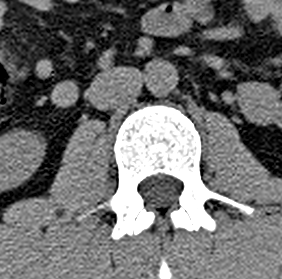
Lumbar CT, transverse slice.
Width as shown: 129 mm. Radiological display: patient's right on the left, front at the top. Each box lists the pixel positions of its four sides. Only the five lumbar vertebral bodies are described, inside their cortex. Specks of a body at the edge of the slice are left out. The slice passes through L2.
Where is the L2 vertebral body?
Box left=119, top=109, right=198, bottom=183.